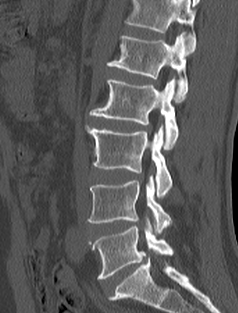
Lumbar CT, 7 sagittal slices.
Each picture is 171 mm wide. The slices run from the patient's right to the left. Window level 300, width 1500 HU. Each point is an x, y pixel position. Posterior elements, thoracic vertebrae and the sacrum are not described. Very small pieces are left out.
Image 1, 12 mm right of the midline: L1 vertebral body at (144, 56); L2 vertebral body at (133, 103); L3 vertebral body at (118, 151); L4 vertebral body at (110, 202); L5 vertebral body at (119, 250).
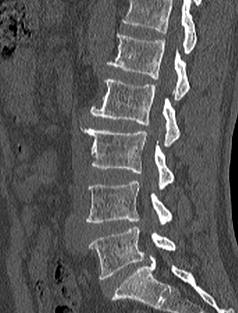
Image 2, 8 mm right of the midline: L1 vertebral body at (143, 56); L2 vertebral body at (123, 101); L3 vertebral body at (113, 151); L4 vertebral body at (108, 202); L5 vertebral body at (117, 251).
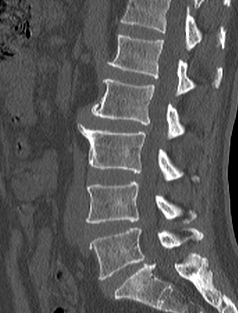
Image 3, 4 mm right of the midline: L1 vertebral body at (134, 55); L2 vertebral body at (122, 101); L3 vertebral body at (109, 151); L4 vertebral body at (108, 202); L5 vertebral body at (116, 251).
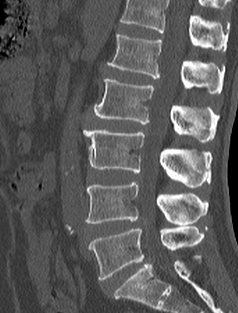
Image 4, near the midline: L1 vertebral body at (135, 55); L2 vertebral body at (121, 101); L3 vertebral body at (112, 151); L4 vertebral body at (107, 202); L5 vertebral body at (114, 252).
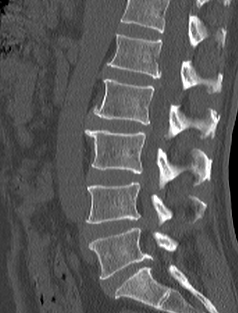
Image 5, 4 mm left of the midline: L1 vertebral body at (137, 55); L2 vertebral body at (127, 102); L3 vertebral body at (113, 151); L4 vertebral body at (108, 202); L5 vertebral body at (115, 252).
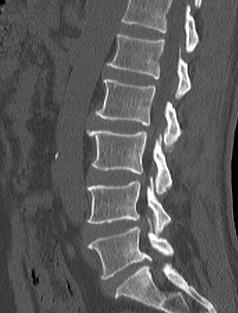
Image 6, 8 mm left of the midline: L1 vertebral body at (135, 55); L2 vertebral body at (123, 102); L3 vertebral body at (115, 151); L4 vertebral body at (109, 202); L5 vertebral body at (118, 251).
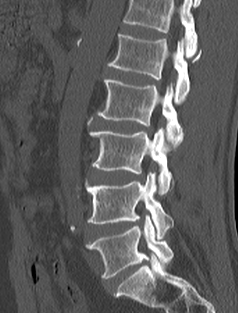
Image 7, 12 mm left of the midline: L1 vertebral body at (135, 55); L2 vertebral body at (126, 103); L3 vertebral body at (118, 151); L4 vertebral body at (112, 203); L5 vertebral body at (119, 251).
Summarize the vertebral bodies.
Trabecular attenuation: 170 HU at L1, 170 HU at L2, 170 HU at L3, 180 HU at L4 and 210 HU at L5. The angle between the upper endplate of L1 and the lower endplate of L5 is about 35°. Heights of L5 within the cortex: about 28 mm anterior, 21 mm central, 22 mm posterior. Inside its endplates, L1 is about 22 mm high at the front, 22 mm centrally and 25 mm at the back.